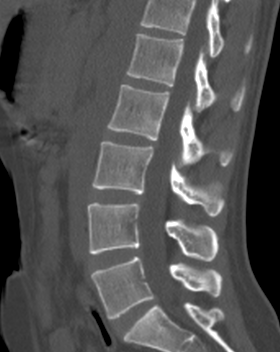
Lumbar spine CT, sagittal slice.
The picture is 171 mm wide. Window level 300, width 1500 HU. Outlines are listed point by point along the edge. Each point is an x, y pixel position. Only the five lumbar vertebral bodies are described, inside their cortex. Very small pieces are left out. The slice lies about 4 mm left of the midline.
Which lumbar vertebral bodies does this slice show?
L1, L2, L3, L4 and L5.
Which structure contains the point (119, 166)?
The L3 body.
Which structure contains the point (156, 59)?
The L1 body.
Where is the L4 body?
Outline 91,206 137,207 134,224 137,243 93,252.
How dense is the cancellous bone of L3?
Trabecular attenuation at L3 is about 220 HU.
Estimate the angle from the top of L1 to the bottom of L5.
The angle between the upper endplate of L1 and the lower endplate of L5 is about 40°.